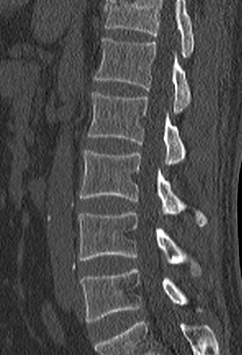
Lumbar spine CT, sagittal slice.
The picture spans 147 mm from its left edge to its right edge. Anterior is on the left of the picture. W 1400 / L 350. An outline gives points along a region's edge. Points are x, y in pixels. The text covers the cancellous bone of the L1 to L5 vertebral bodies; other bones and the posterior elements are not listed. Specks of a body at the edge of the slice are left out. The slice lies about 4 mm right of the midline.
Lumbar vertebral bodies on this slice: L1, L2, L3, L4 and L5. The cancellous bone measures about 150 HU at L1, 130 HU at L2, 140 HU at L3, 150 HU at L4 and 120 HU at L5.
Position of the body of L1: outline 105,39 154,45 148,87 120,80 97,80 105,59.
Body of L2: outline 95,93 104,98 145,99 144,113 137,119 141,129 140,142 116,136 90,137 95,120 93,97.
The body of L3 is at outline 87,151 100,157 138,156 138,169 129,175 130,182 136,186 136,200 119,194 82,197.
Position of the body of L4: outline 82,215 134,215 134,230 126,231 124,236 134,243 136,255 102,253 82,259.
Position of the body of L5: outline 133,271 139,274 134,290 139,300 138,308 112,309 89,322 87,294 82,281 87,277 111,279 117,275 128,275.